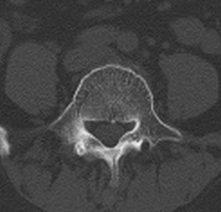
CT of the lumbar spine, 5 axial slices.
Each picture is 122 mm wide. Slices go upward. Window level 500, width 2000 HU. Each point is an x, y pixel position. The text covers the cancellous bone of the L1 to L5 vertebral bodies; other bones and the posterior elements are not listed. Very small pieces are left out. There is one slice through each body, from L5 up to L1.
Image 1, axial: body of L5 at (114, 93).
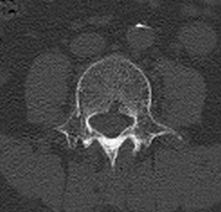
Image 2, axial: body of L4 at (114, 80).
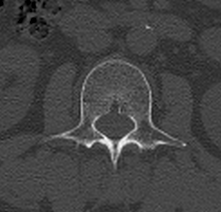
Image 3, axial: body of L3 at (117, 83).
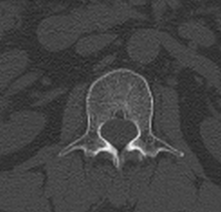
Image 4, axial: body of L2 at (124, 90).
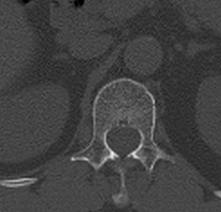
Image 5, axial: body of L1 at (124, 102).
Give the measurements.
The cancellous bone measures about 120 HU at L1, 130 HU at L2, 110 HU at L3, 110 HU at L4 and 110 HU at L5.